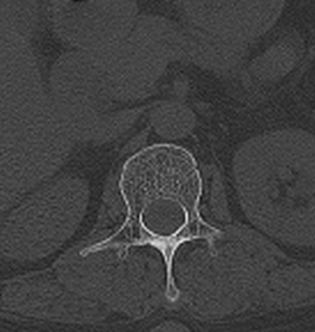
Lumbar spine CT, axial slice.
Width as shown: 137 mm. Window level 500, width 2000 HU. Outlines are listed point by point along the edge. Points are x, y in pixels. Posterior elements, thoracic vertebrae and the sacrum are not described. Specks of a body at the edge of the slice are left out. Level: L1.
- The slice cuts through the L1 vertebral body.
- The cancellous bone of L1 covers about 7.1 cm² here.
Position of the L1 body: outline 156,146 181,149 192,158 199,179 193,211 172,197 160,195 147,202 138,216 130,214 123,194 126,165 135,156.